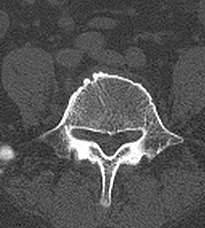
CT of the lumbar spine, 5 transverse slices.
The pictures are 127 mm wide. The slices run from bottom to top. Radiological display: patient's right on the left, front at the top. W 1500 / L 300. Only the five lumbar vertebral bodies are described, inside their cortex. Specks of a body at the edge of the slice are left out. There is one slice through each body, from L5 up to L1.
Image 1, axial: L5, about 160 HU.
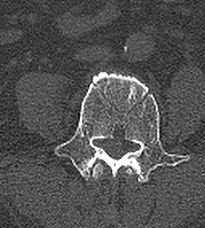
Image 2, axial: L4, about 170 HU.
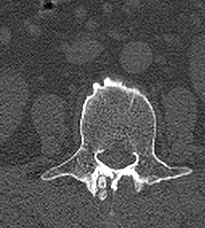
Image 3, axial: L3, about 130 HU.
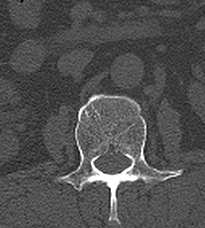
Image 4, axial: L2, about 140 HU.
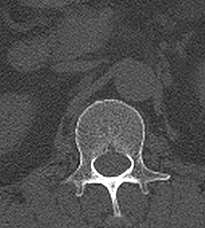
Image 5, axial: L1, about 160 HU.
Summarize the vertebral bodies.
Trabecular attenuation: 140 HU at L1, 130 HU at L2, 140 HU at L3, 150 HU at L4 and 160 HU at L5.